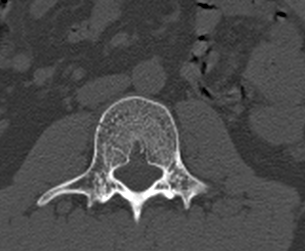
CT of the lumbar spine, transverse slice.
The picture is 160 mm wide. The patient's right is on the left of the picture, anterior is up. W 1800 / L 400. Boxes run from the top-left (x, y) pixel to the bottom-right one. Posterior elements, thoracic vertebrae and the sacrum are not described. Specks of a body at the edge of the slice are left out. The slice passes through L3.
- The slice cuts through the L3 vertebral body.
- The cancellous bone of L3 covers about 11.7 cm² here.
- Mean attenuation inside L3: about 200 HU.
Position of the body of L3: box (93, 98) to (177, 173).